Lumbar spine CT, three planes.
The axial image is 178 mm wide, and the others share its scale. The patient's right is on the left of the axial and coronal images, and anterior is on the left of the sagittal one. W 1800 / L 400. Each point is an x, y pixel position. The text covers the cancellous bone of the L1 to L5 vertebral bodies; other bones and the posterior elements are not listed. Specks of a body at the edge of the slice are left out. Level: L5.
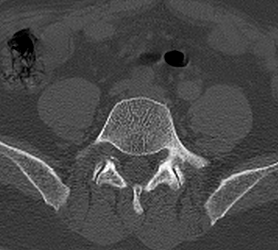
Image 1, axial: L5 body at (139, 126).
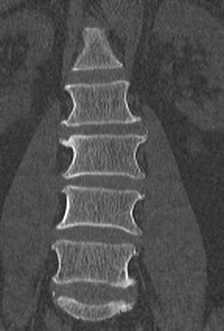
Image 2, coronal: L1 body at (96, 55); L2 body at (95, 103); L3 body at (103, 154); L4 body at (84, 206); L5 body at (77, 261).
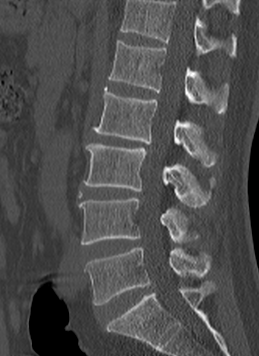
Image 3, sagittal: L1 body at (139, 66); L2 body at (123, 117); L3 body at (110, 166); L4 body at (111, 219); L5 body at (111, 276).
The cancellous bone measures about 190 HU at L1, 190 HU at L2, 180 HU at L3, 180 HU at L4 and 190 HU at L5. Lordosis from the top of L1 to the bottom of L5 measures about 25°. Heights of L5 within the cortex: about 28 mm anterior, 21 mm central, 24 mm posterior. Heights of L1 within the cortex: about 24 mm anterior, 22 mm central, 26 mm posterior.